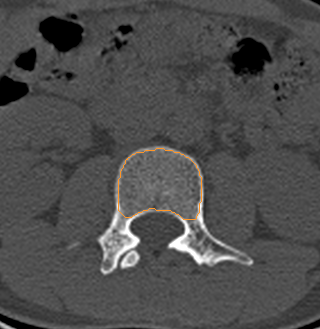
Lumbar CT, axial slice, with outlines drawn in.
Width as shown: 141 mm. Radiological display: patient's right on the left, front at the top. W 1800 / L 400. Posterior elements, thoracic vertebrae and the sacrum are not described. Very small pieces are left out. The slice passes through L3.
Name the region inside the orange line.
The L3 vertebral body.